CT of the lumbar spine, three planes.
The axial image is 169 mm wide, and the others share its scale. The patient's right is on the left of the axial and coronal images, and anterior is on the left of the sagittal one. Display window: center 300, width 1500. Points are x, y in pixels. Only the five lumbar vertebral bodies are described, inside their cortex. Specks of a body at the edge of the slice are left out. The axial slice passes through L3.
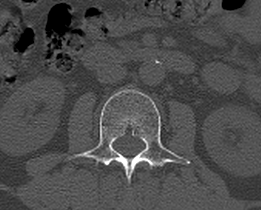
Image 1, axial: body of L3 at (129, 109).
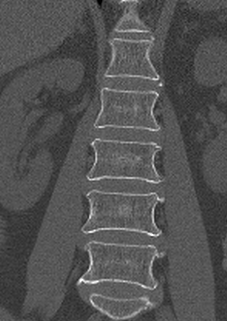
Image 2, coronal: body of L1 at (130, 59); body of L2 at (133, 109); body of L3 at (114, 159); body of L4 at (108, 210); body of L5 at (108, 261).
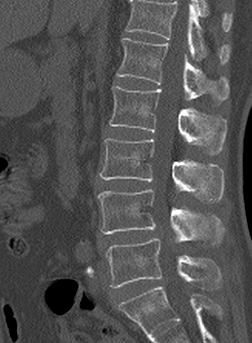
Image 3, sagittal: body of L1 at (142, 60); body of L2 at (132, 108); body of L3 at (124, 159); body of L4 at (121, 210); body of L5 at (127, 263).
- The cancellous bone measures about 120 HU at L1, 130 HU at L2, 110 HU at L3, 110 HU at L4 and 110 HU at L5.
- The angle between the upper endplate of L1 and the lower endplate of L5 is about 20°.
- Inside its endplates, L3 is about 25 mm high at the front, 22 mm centrally and 24 mm at the back.
- Heights of L5 within the cortex: about 26 mm anterior, 20 mm central, 24 mm posterior.